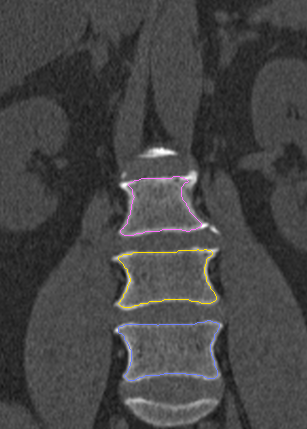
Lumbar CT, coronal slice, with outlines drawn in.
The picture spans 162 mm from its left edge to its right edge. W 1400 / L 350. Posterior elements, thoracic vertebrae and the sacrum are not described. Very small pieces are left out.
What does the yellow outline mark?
The cancellous bone of the L4 vertebral body. Mean attenuation inside L4: about 130 HU.
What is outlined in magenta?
The cancellous bone of the L3 vertebral body. The cancellous bone of L3 measures about 150 HU.
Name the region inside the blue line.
The L5 vertebral body.